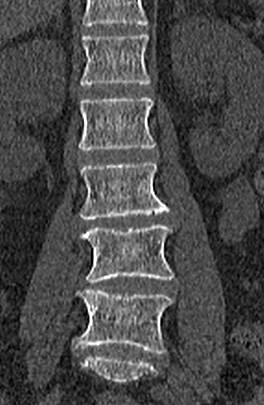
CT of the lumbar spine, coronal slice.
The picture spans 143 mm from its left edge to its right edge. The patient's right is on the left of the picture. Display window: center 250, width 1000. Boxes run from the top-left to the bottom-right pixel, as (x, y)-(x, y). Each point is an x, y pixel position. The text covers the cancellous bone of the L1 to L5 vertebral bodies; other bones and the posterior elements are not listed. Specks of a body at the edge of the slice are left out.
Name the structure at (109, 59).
The L1 body.
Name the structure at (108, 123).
The L2 body.
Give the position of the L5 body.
Box (81, 292)-(169, 352).
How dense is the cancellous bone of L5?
Trabecular attenuation at L5 is about 160 HU.